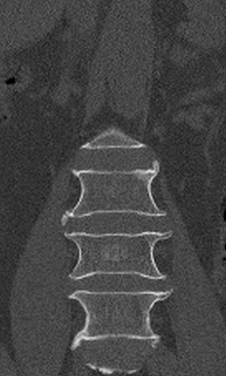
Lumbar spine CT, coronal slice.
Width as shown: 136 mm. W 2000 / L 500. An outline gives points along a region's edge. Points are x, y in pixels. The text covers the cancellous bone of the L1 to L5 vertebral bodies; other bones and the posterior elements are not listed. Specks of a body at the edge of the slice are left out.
Findings: Lumbar vertebral bodies on this slice: L2, L3, L4 and L5.
Position of the L2 vertebral body: outline 108,133 116,133 124,138 127,138 140,145 135,147 122,146 109,146 107,148 89,147 89,144 92,141.
L3 vertebral body: outline 149,171 153,173 149,196 159,214 100,211 74,215 84,192 80,172.
L4 vertebral body: outline 74,234 96,237 169,234 163,240 155,241 151,248 153,264 161,277 149,277 136,271 95,271 81,277 71,277 81,259 81,250 68,236.
Position of the L5 vertebral body: outline 77,292 163,294 163,297 149,308 147,317 149,337 125,334 85,337 88,312 83,303 73,297.